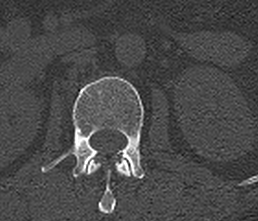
CT of the lumbar spine, axial slice.
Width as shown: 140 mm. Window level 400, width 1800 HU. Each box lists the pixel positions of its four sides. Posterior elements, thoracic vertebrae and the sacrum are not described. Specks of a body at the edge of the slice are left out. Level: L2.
L2 body: box left=75, top=79, right=142, bottom=139.
Findings: The slice cuts through the L2 vertebral body. Here it is about 36 mm across and 33 mm from front to back. Trabecular attenuation at L2 is about 170 HU.